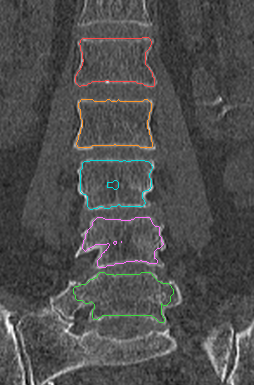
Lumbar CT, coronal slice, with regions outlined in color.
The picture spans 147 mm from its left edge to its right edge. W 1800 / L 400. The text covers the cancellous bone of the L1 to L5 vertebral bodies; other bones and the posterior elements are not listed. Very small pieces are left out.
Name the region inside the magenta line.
The L4 body. Trabecular attenuation at L4 is about 80 HU.
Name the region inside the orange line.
The L2 body.
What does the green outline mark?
The cancellous bone of the L5 body.
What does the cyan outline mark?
The L3 body.
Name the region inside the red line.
The cancellous bone of the L1 body. Mean attenuation inside L1: about 70 HU.